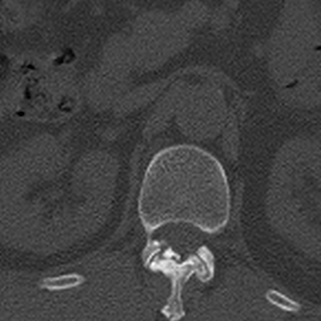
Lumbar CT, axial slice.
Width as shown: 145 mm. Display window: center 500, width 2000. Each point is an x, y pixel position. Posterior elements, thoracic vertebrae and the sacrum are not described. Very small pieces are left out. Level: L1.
The slice cuts through the L1 vertebral body. The cancellous bone of L1 covers about 11.3 cm² here. Mean attenuation inside L1: about 140 HU.
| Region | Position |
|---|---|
| L1 vertebral body | (183, 183) |